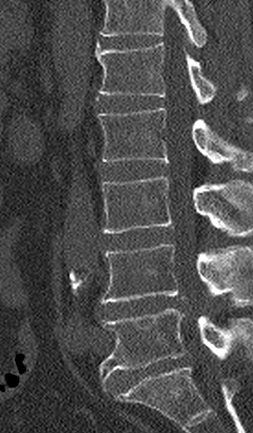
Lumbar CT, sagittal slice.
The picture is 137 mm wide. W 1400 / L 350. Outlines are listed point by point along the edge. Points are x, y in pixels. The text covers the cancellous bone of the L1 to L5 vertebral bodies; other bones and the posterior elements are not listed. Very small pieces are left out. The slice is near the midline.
Findings: The slice shows the L1, L2, L3, L4 and L5 vertebral bodies. Lordosis from the top of L1 to the bottom of L5 measures about 10°.
Position of the L1 body: outline (158, 46) (162, 46) (159, 74) (163, 95) (103, 92) (106, 66) (99, 51) (152, 49).
The L2 body is at outline (159, 111) (164, 113) (160, 136) (165, 160) (104, 159) (107, 136) (100, 116).
Position of the L3 body: outline (155, 178) (165, 178) (167, 224) (128, 228) (120, 232) (107, 231) (108, 208) (104, 185) (108, 182) (123, 184).
The L4 body is at outline (166, 244) (173, 250) (175, 292) (105, 300) (114, 277) (108, 252) (149, 250).
The L5 body is at outline (169, 311) (179, 315) (177, 330) (182, 346) (181, 355) (163, 357) (132, 368) (119, 366) (112, 360) (119, 337) (109, 324) (120, 320) (159, 316).